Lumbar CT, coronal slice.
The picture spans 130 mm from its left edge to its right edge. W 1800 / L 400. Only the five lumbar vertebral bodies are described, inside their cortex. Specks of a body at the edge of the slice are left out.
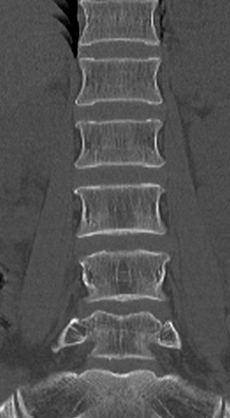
- The slice shows the L1, L2, L3, L4 and L5 vertebral bodies.
- The cancellous bone measures about 100 HU at L1, 110 HU at L2, 130 HU at L3, 130 HU at L4 and 90 HU at L5.